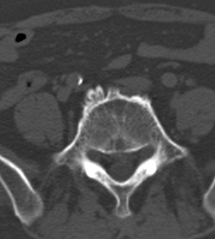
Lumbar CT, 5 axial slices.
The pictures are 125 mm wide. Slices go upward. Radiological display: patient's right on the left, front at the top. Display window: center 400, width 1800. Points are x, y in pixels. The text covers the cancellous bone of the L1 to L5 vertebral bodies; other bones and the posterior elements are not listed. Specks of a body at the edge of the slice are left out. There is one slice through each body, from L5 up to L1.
Image 1, axial: L5 vertebral body at (108, 128).
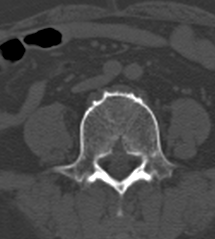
Image 2, axial: L4 vertebral body at (122, 119).
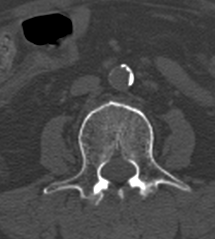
Image 3, axial: L3 vertebral body at (111, 128).
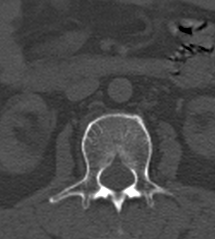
Image 4, axial: L2 vertebral body at (125, 137).
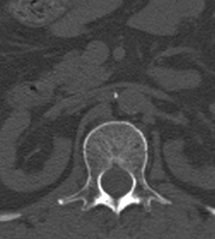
Image 5, axial: L1 vertebral body at (113, 141).
Summary: The cancellous bone measures about 130 HU at L1, 120 HU at L2, 120 HU at L3, 100 HU at L4 and 120 HU at L5.